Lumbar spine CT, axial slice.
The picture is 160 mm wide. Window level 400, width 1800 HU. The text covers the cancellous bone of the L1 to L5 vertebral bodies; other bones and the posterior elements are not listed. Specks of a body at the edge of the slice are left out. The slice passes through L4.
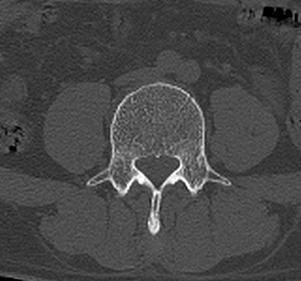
The L4 vertebral body is shown. Here it is about 48 mm across and 42 mm from front to back. Trabecular attenuation at L4 is about 130 HU.